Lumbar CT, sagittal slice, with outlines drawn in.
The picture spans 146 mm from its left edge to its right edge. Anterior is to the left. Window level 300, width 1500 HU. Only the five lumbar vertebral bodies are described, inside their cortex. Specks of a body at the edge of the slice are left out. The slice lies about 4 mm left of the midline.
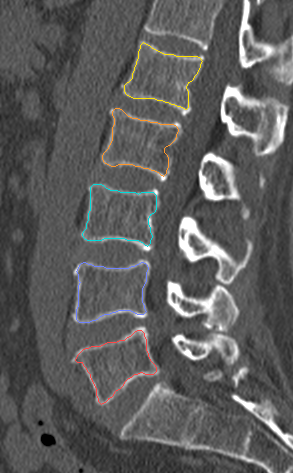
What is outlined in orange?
The cancellous bone of the L2 body.
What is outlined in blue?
The L4 body.
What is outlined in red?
The cancellous bone of the L5 body.
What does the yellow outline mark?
The L1 body.
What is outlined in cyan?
The cancellous bone of the L3 body.